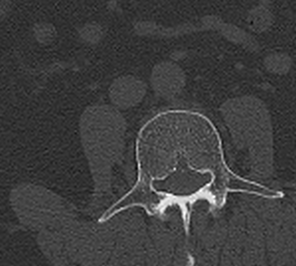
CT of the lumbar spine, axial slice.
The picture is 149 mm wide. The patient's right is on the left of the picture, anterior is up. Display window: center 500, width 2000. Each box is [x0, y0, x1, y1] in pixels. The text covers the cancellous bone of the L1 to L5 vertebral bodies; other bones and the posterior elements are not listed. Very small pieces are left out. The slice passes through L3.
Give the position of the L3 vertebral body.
Box [138, 112, 223, 182].
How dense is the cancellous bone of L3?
The cancellous bone of L3 measures about 100 HU.